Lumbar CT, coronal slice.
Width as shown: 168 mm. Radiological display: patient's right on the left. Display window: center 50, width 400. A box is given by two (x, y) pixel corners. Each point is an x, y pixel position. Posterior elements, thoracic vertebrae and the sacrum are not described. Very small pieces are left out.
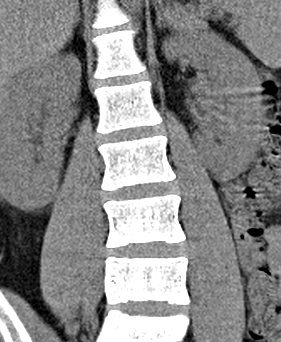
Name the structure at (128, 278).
The body of L5.
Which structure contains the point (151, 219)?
The body of L4.
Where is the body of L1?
Box (99, 34)-(140, 75).
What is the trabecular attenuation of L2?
Trabecular attenuation at L2 is about 200 HU.